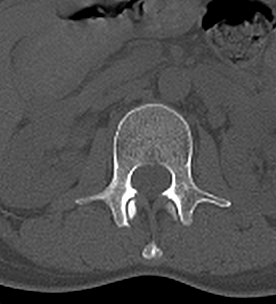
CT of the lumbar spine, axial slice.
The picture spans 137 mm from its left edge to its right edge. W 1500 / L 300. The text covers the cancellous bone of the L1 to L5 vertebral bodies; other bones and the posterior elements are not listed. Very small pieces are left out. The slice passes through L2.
The slice cuts through the L2 vertebral body. The cancellous bone of L2 covers about 9.6 cm² here. The cancellous bone of L2 measures about 180 HU.